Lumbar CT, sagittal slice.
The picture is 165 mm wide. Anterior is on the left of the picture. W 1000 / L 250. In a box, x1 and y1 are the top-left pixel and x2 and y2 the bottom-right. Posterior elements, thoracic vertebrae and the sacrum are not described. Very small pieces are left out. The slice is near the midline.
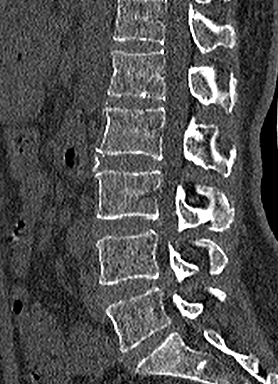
The slice cuts through L1, L2, L3, L4 and L5. Lordosis from the top of L1 to the bottom of L5 measures about 35°.
Body of L1: box x1=109 y1=52 x2=164 y2=98.
Position of the body of L2: box x1=101 y1=109 x2=164 y2=159.
Body of L3: box x1=99 y1=172 x2=159 y2=218.
The body of L4 is at box x1=98 y1=233 x2=157 y2=284.
Position of the body of L5: box x1=108 y1=290 x2=169 y2=351.